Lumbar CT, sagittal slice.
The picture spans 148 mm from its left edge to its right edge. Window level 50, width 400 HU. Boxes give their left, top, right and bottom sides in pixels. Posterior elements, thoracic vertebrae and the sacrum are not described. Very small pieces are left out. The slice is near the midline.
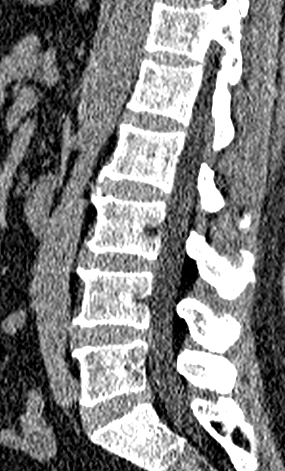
The slice cuts through L1, L2, L3, L4 and L5. Lordosis from the top of L1 to the bottom of L5 measures about 25°. Inside its endplates, L1 is about 25 mm high at the front, 23 mm centrally and 26 mm at the back.
Position of the L1 body: box left=130, top=63, right=199, bottom=120.
L2 body: box left=109, top=126, right=182, bottom=188.
L3 body: box left=92, top=199, right=163, bottom=257.
Position of the L4 body: box left=80, top=272, right=149, bottom=326.
The L5 body is at box left=76, top=343, right=146, bottom=404.